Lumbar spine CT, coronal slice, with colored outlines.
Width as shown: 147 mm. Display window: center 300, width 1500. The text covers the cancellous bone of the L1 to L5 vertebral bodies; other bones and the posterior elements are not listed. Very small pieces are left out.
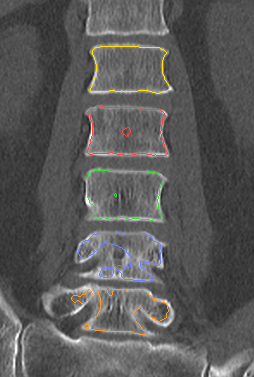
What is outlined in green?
The cancellous bone of the L3 vertebral body.
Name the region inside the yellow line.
The cancellous bone of the L1 vertebral body. Mean attenuation inside L1: about 150 HU.
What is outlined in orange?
The L5 vertebral body. Trabecular attenuation at L5 is about 140 HU.
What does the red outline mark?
The L2 vertebral body.
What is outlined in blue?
The L4 vertebral body. Mean attenuation inside L4: about 240 HU.